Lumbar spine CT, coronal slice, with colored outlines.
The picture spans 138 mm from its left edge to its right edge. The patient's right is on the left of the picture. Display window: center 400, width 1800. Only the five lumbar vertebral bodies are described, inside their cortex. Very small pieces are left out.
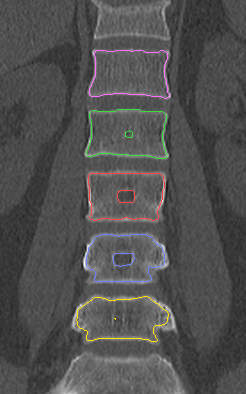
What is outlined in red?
The L3 vertebral body. The cancellous bone of L3 measures about 160 HU.
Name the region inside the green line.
The cancellous bone of the L2 vertebral body.
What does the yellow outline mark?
The L5 vertebral body.
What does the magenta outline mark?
The cancellous bone of the L1 vertebral body. Mean attenuation inside L1: about 150 HU.
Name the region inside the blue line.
The L4 vertebral body.